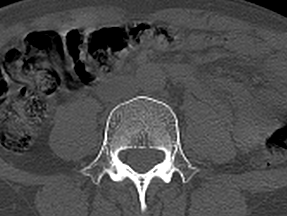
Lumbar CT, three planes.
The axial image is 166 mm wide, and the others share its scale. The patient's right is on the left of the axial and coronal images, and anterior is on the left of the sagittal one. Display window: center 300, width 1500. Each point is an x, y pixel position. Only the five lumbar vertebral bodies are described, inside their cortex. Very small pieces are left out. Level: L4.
Image 1, axial: body of L4 at (142, 122).
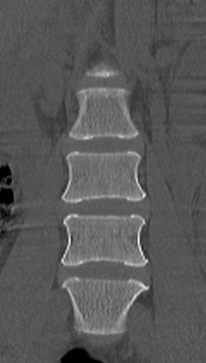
Image 2, coronal: body of L2 at (103, 114); body of L3 at (93, 176); body of L4 at (90, 238); body of L5 at (100, 305).
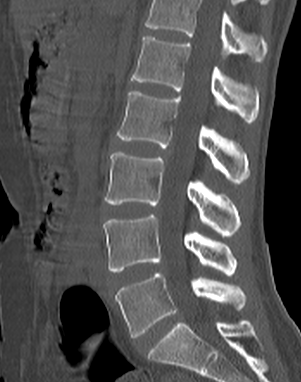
Image 3, sagittal: body of L1 at (161, 63); body of L2 at (145, 119); body of L3 at (132, 179); body of L4 at (129, 242); body of L5 at (143, 303).
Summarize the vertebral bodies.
Trabecular attenuation: 200 HU at L1, 200 HU at L2, 210 HU at L3, 220 HU at L4 and 220 HU at L5. Lordosis from the top of L1 to the bottom of L5 measures about 45°. Heights of L2 within the cortex: about 28 mm anterior, 24 mm central, 26 mm posterior. Heights of L1 within the cortex: about 26 mm anterior, 23 mm central, 25 mm posterior.